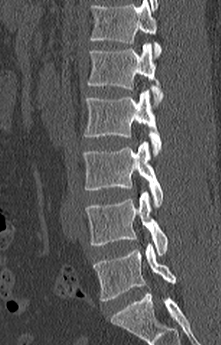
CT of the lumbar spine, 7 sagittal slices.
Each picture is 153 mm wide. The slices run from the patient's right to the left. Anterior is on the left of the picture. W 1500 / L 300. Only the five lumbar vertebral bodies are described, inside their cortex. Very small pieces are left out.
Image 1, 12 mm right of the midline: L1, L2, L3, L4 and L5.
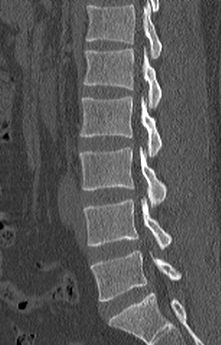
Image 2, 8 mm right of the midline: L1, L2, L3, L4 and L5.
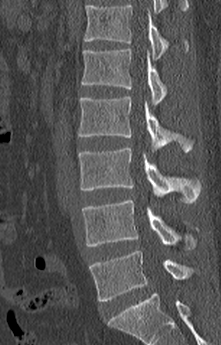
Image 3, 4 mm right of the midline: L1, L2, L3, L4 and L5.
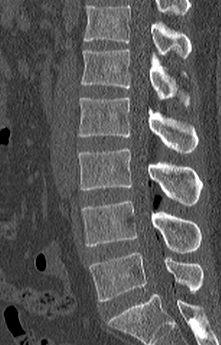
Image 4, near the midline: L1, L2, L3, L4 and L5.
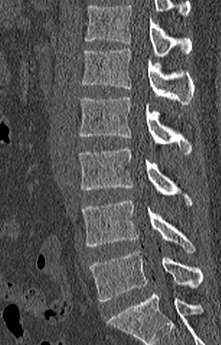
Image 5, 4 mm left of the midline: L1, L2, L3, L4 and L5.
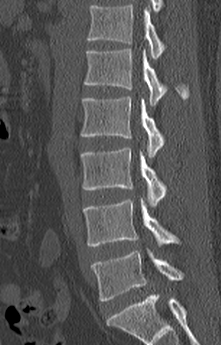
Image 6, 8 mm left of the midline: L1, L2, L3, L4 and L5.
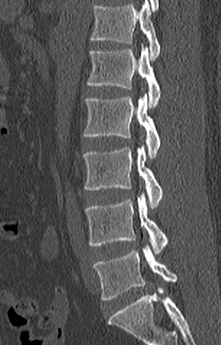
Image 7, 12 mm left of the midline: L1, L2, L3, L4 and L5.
Summary: Trabecular attenuation: 210 HU at L1, 200 HU at L2, 200 HU at L3, 200 HU at L4 and 190 HU at L5. Lordosis from the top of L1 to the bottom of L5 measures about 20°. Heights of L5 within the cortex: about 25 mm anterior, 20 mm central, 23 mm posterior. Inside its endplates, L3 is about 24 mm high at the front, 22 mm centrally and 24 mm at the back.